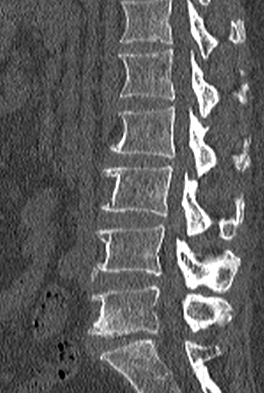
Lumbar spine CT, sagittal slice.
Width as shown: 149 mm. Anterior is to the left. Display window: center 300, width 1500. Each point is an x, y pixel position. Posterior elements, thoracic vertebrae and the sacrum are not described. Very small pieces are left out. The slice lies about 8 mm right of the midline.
The slice cuts through L1, L2, L3, L4 and L5. The cancellous bone measures about 160 HU at L1, 160 HU at L2, 160 HU at L3, 160 HU at L4 and 210 HU at L5.
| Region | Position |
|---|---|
| L1 vertebral body | (148, 73) |
| L2 vertebral body | (150, 132) |
| L3 vertebral body | (143, 189) |
| L4 vertebral body | (128, 249) |
| L5 vertebral body | (122, 310) |